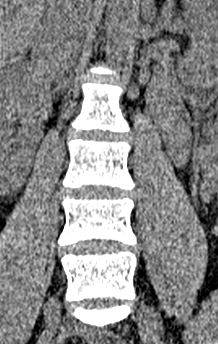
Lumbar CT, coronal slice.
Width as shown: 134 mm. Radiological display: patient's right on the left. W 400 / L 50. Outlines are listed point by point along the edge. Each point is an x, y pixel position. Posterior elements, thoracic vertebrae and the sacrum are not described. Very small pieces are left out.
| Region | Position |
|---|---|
| body of L2 | outline (90, 87) (111, 87) (117, 91) (115, 99) (117, 111) (120, 119) (128, 128) (77, 127) (74, 124) (86, 109) (89, 95) (87, 93) |
| body of L3 | outline (73, 143) (126, 146) (123, 164) (133, 185) (65, 185) (73, 164) (70, 145) |
| body of L4 | outline (65, 201) (129, 201) (127, 223) (135, 240) (87, 236) (60, 242) (68, 224) |
| body of L5 | outline (120, 255) (133, 257) (130, 277) (131, 296) (117, 292) (95, 292) (87, 296) (68, 297) (71, 279) (64, 258) |
Lumbar vertebral bodies on this slice: L2, L3, L4 and L5. The cancellous bone measures about 210 HU at L2, 240 HU at L3 and 250 HU at L4.